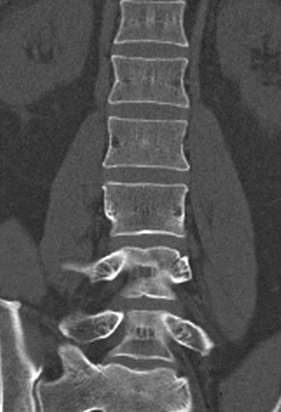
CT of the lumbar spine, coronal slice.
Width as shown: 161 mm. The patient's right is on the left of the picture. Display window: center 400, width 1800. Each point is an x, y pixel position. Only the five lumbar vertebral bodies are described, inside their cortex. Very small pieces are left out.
The slice cuts through L1, L2, L3, L4 and L5.
{"body of L1": "(138, 80)", "body of L2": "(132, 143)", "body of L3": "(135, 208)", "body of L4": "(167, 262); (137, 291); (158, 290)", "body of L5": "(146, 345); (169, 322)"}